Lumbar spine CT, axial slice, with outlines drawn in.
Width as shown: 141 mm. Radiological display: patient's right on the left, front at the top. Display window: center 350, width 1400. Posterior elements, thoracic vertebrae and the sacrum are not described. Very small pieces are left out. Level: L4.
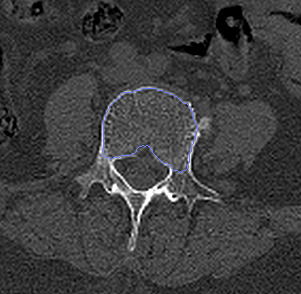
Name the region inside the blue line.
The L4 vertebral body. The cancellous bone of L4 measures about 90 HU.